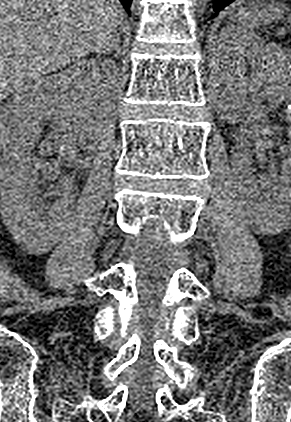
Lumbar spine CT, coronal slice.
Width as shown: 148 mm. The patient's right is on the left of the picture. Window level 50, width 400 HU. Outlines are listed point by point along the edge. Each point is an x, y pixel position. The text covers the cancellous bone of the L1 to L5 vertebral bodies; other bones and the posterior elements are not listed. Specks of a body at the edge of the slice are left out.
Body of L1: outline 149,56 197,58 196,79 202,102 200,104 132,102 129,94 135,80 137,67 135,57 147,58.
Body of L2: outline 149,123 207,127 202,146 207,174 199,178 118,170 127,147 125,125.
Position of the body of L3: outline 125,192 186,197 198,200 201,205 194,218 194,226 187,235 175,235 166,221 154,215 145,217 136,227 125,227 119,201 119,196.
The slice shows the L1, L2 and L3 vertebral bodies. The cancellous bone measures about 60 HU at L1, 80 HU at L2 and 60 HU at L3.